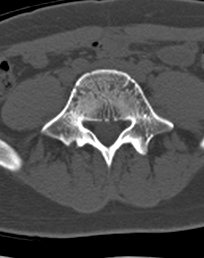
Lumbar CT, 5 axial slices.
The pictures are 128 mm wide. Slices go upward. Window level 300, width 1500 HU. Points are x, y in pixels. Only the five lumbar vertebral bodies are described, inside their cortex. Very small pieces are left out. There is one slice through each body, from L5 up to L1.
Image 1, axial: L5 body at (103, 95).
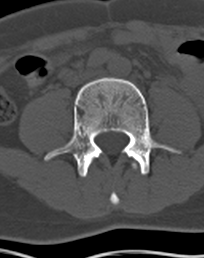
Image 2, axial: L4 body at (106, 104).
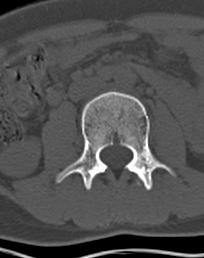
Image 3, axial: L3 body at (112, 118).
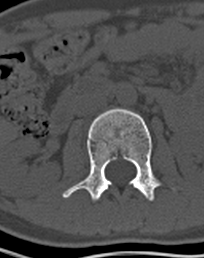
Image 4, axial: L2 body at (118, 131).
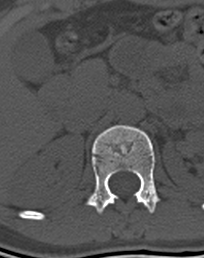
Image 5, axial: L1 body at (121, 148).
Summary: Trabecular attenuation: 260 HU at L1, 260 HU at L2, 270 HU at L3, 260 HU at L4 and 260 HU at L5.